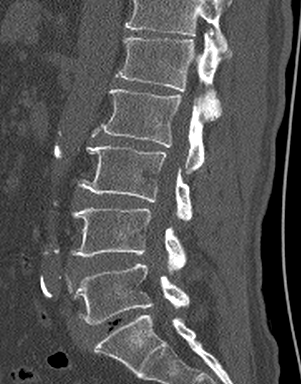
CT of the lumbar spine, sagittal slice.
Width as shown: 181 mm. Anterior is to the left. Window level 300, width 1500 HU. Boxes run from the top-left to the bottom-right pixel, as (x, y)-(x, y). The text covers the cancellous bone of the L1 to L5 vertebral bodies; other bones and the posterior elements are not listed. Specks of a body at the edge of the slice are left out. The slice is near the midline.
Findings: Lumbar vertebral bodies on this slice: L1, L2, L3, L4 and L5. Trabecular attenuation: 140 HU at L1, 140 HU at L2, 140 HU at L3, 140 HU at L4 and 130 HU at L5. The angle between the upper endplate of L1 and the lower endplate of L5 is about 20°.
Body of L1: box (121, 39)-(191, 89).
Body of L2: box (106, 91)-(178, 144).
Body of L3: box (86, 148)-(163, 200).
The body of L4 is at box (81, 210)-(148, 256).
Body of L5: box (81, 267)-(149, 324).